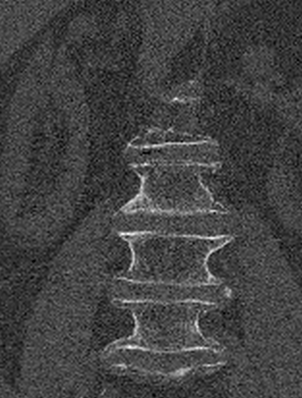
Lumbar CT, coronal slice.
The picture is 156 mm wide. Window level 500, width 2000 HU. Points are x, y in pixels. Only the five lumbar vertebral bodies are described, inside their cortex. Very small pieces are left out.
The slice cuts through L2, L3, L4 and L5.
The L2 body is at (191, 137).
L3 body: (177, 183).
L4 body: (159, 258).
Position of the L5 body: (162, 325).